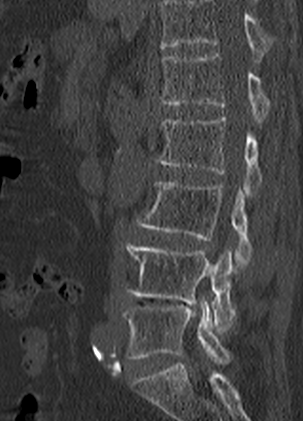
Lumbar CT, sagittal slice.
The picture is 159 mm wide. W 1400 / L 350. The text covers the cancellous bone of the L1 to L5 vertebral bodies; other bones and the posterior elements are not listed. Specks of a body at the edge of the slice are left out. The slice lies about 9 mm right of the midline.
The slice shows the L1, L2, L3, L4 and L5 vertebral bodies. The cancellous bone measures about 60 HU at L1, 40 HU at L2, 20 HU at L3, 30 HU at L4 and 70 HU at L5.